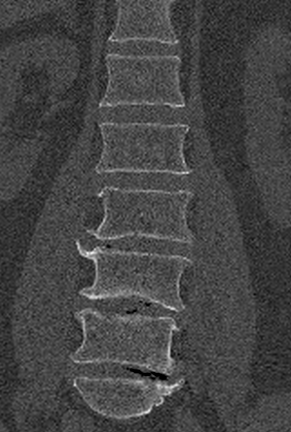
Lumbar CT, coronal slice.
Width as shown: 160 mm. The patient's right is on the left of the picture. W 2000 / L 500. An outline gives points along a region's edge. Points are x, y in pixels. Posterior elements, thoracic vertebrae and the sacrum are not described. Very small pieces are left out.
Findings: The slice cuts through L1, L2, L3, L4 and L5. Trabecular attenuation: 100 HU at L1, 90 HU at L2, 80 HU at L3, 110 HU at L4 and 140 HU at L5.
The body of L1 is at outline 110,57 177,59 175,83 182,103 103,104 111,86.
The body of L2 is at outline 101,125 186,127 179,150 187,171 100,172 97,169 107,148.
The body of L3 is at outline 106,188 188,192 183,220 192,241 145,234 99,237 96,233 107,217 103,196.
Position of the body of L4: outline 98,249 186,259 189,265 181,270 177,286 181,308 142,294 86,294 96,284.
The body of L5 is at outline 85,310 101,317 172,319 169,360 174,369 161,368 148,359 142,363 76,361 74,354 87,340 85,321 80,314.